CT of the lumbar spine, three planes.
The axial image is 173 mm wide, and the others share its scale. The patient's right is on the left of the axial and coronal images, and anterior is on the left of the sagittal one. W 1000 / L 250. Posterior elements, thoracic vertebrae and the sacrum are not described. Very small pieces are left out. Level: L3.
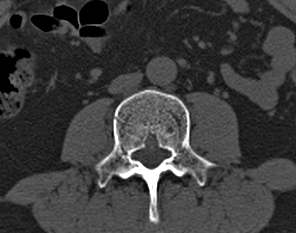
Image 1, axial: L3, about 130 HU.
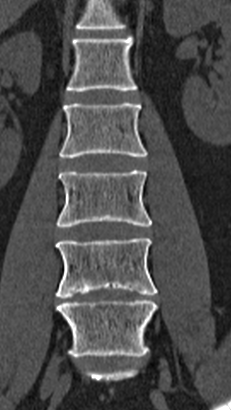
Image 2, coronal: L1, L2, L3, L4 and L5.
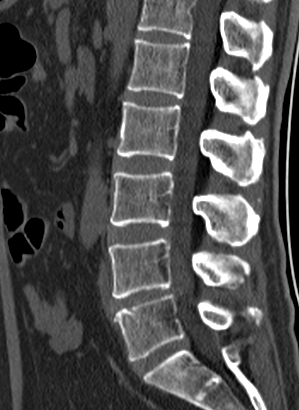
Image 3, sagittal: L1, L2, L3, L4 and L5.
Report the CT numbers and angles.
Summary: The cancellous bone measures about 140 HU at L1, 160 HU at L2, 130 HU at L3, 130 HU at L4 and 150 HU at L5. Lordosis from the top of L1 to the bottom of L5 measures about 30°. Inside its endplates, L3 is about 29 mm high at the front, 25 mm centrally and 28 mm at the back. Inside its endplates, L4 is about 29 mm high at the front, 24 mm centrally and 26 mm at the back.